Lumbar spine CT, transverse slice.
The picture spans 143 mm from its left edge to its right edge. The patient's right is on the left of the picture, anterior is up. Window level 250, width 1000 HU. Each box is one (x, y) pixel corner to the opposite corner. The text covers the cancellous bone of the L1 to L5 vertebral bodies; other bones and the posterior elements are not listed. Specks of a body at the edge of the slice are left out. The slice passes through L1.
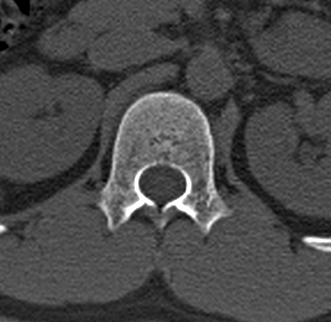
Findings: The slice cuts through the L1 vertebral body. Cross-sectional area of the cancellous bone of L1: about 11.5 cm². Trabecular attenuation at L1 is about 180 HU.
Position of the body of L1: box (114, 94) to (210, 182).